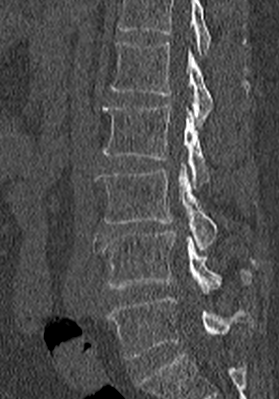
Lumbar CT, sagittal slice.
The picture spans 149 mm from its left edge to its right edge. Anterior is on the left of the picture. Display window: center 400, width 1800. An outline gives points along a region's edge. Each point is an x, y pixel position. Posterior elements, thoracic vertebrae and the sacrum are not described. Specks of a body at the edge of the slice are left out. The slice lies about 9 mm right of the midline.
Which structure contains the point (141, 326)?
The L5 vertebral body.
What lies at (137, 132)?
The L2 vertebral body.
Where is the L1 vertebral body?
Outline 122,42 126,46 165,44 168,47 167,95 155,91 116,90 121,67 121,55 117,45.
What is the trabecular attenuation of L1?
The cancellous bone of L1 measures about 90 HU.